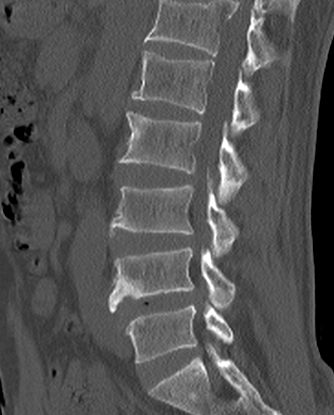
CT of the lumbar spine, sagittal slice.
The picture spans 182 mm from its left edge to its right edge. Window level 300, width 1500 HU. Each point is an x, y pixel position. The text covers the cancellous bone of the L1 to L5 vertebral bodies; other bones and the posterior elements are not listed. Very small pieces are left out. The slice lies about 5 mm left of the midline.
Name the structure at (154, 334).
The body of L5.
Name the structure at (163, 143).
The body of L2.
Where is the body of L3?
(143, 210).
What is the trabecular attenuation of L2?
Trabecular attenuation at L2 is about 140 HU.
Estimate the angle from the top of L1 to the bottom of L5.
Lordosis from the top of L1 to the bottom of L5 measures about 25°.